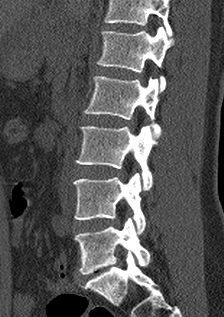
Lumbar CT, 5 sagittal slices.
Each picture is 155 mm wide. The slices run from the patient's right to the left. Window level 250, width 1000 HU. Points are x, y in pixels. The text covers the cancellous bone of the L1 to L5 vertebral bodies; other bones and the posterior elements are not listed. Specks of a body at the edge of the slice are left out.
Image 1, 12 mm right of the midline: L1 body at (129, 50); L2 body at (115, 97); L3 body at (102, 146); L4 body at (95, 198); L5 body at (98, 248).
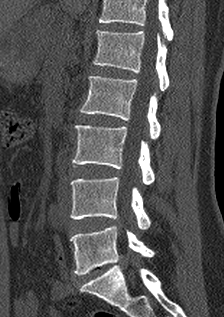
Image 2, 6 mm right of the midline: L1 body at (122, 50); L2 body at (110, 97); L3 body at (102, 146); L4 body at (97, 197); L5 body at (92, 249).
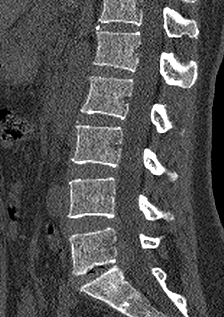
Image 3, near the midline: L1 body at (114, 49); L2 body at (107, 95); L3 body at (95, 144); L4 body at (88, 196); L5 body at (88, 249).
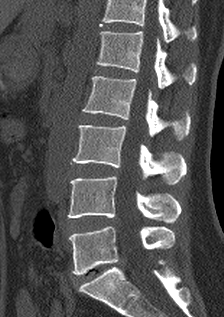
Image 4, 6 mm left of the midline: L1 body at (118, 49); L2 body at (112, 97); L3 body at (98, 144); L4 body at (89, 196); L5 body at (89, 248).
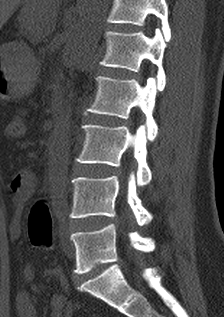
Image 5, 12 mm left of the midline: L1 body at (126, 50); L2 body at (115, 97); L3 body at (104, 144); L4 body at (93, 196); L5 body at (94, 247).
- Trabecular attenuation: 230 HU at L1, 220 HU at L2, 220 HU at L3, 220 HU at L4 and 230 HU at L5.
- Lordosis from the top of L1 to the bottom of L5 measures about 25°.
- Inside its endplates, L5 is about 27 mm high at the front, 20 mm centrally and 22 mm at the back.
- Inside its endplates, L2 is about 24 mm high at the front, 23 mm centrally and 26 mm at the back.